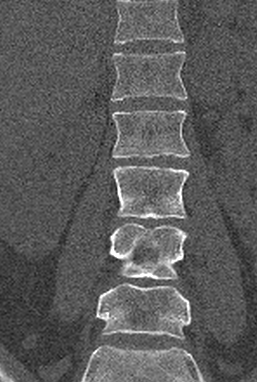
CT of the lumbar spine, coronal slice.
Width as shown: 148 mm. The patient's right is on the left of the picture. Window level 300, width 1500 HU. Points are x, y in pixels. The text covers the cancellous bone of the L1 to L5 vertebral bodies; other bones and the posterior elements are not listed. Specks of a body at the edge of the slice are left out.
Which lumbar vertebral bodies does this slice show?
L1, L2, L3, L4 and L5.
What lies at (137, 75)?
The body of L1.
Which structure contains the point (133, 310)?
The body of L5.
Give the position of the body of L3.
(160, 189).
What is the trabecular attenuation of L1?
The cancellous bone of L1 measures about 140 HU.